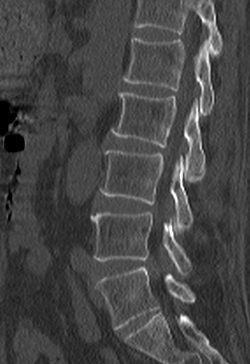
CT of the lumbar spine, sagittal slice.
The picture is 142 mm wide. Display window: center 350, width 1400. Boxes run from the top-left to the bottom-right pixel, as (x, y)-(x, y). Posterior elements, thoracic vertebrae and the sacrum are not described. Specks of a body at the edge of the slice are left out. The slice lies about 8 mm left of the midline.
Findings: The slice shows the L1, L2, L3, L4 and L5 vertebral bodies. The cancellous bone measures about 50 HU at L1, 50 HU at L2, 50 HU at L3, 60 HU at L4 and 90 HU at L5.
L1 body: box (127, 40)-(181, 89).
The L2 body is at box (115, 94)-(173, 144).
Position of the L3 body: box (103, 151)-(160, 202).
The L4 body is at box (96, 212)-(150, 260).
The L5 body is at box (98, 270)-(156, 326).